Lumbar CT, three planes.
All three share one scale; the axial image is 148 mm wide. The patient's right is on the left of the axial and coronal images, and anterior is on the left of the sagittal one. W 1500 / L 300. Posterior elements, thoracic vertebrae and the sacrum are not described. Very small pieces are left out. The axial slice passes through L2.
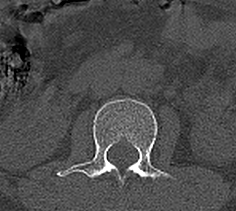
Image 1, axial: L2, about 160 HU.
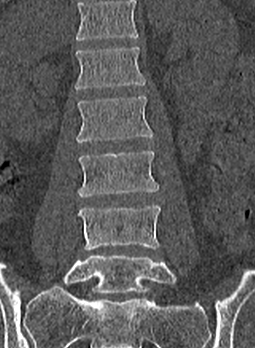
Image 2, coronal: L1, L2, L3, L4 and L5.
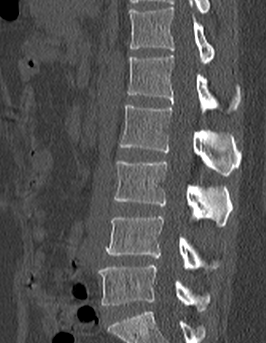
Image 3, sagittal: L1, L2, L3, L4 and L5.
The cancellous bone measures about 180 HU at L1, 170 HU at L2, 180 HU at L3, 180 HU at L4 and 190 HU at L5. The angle from the top of L1 to the bottom of L5 measures less than 10°. Inside its endplates, L4 is about 22 mm high at the front, 21 mm centrally and 23 mm at the back. Heights of L3 within the cortex: about 24 mm anterior, 23 mm central, 26 mm posterior.